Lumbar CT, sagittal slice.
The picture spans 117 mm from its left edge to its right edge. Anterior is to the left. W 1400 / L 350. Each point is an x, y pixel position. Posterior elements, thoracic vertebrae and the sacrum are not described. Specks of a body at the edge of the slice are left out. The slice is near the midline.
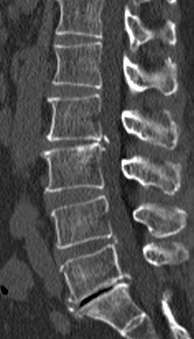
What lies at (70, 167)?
The body of L3.
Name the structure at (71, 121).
The body of L2.
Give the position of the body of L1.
(76, 63).
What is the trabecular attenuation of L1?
Mean attenuation inside L1: about 100 HU.
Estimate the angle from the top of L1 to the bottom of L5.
The angle between the upper endplate of L1 and the lower endplate of L5 is about 40°.